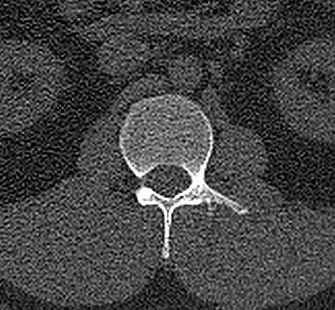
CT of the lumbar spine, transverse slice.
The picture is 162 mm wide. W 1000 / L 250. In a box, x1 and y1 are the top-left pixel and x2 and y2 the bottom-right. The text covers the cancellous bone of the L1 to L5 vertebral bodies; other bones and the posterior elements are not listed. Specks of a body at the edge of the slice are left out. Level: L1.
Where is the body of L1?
Box x1=123 y1=96 x2=210 y2=175.
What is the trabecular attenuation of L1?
Trabecular attenuation at L1 is about 180 HU.